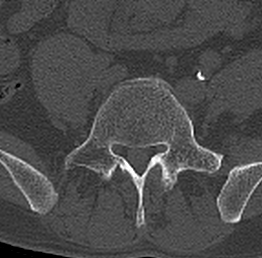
CT of the lumbar spine, transverse slice.
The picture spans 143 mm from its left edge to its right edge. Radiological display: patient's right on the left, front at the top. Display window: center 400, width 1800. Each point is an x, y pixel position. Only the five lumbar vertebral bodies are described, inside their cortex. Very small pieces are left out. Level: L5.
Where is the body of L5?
(143, 113).
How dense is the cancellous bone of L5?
The cancellous bone of L5 measures about 90 HU.